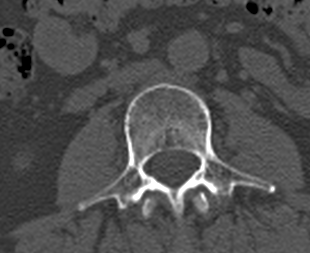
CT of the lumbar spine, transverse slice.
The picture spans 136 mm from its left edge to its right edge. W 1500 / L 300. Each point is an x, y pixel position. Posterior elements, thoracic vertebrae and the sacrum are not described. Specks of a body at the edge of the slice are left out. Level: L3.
- The slice cuts through the L3 vertebral body.
- It measures about 35 mm across and 32 mm from front to back on this slice.
Position of the L3 vertebral body: (153, 117).